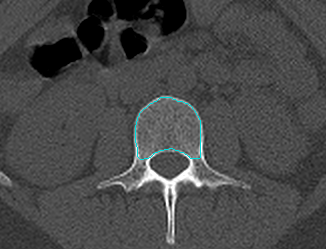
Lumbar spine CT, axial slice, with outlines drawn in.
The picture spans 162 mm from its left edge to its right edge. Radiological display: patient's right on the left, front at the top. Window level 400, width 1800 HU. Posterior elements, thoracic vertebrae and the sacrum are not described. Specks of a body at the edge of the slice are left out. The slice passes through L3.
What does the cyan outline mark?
The L3 vertebral body.